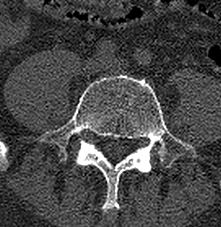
Lumbar spine CT, 5 axial slices.
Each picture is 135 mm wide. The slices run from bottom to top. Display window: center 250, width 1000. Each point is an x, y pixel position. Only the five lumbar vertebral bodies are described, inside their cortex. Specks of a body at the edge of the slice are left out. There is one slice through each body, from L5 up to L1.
Image 1, axial: L5 vertebral body at (121, 106).
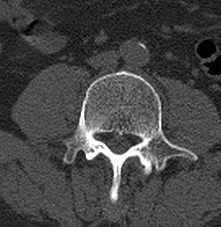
Image 2, axial: L4 vertebral body at (124, 102).
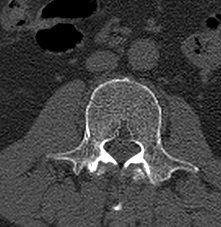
Image 3, axial: L3 vertebral body at (118, 103).
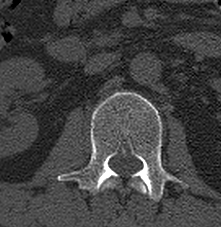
Image 4, axial: L2 vertebral body at (125, 120).
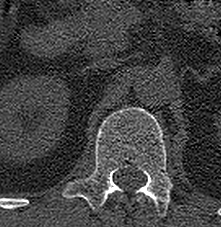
Image 5, axial: L1 vertebral body at (132, 135).
Summary: The cancellous bone measures about 120 HU at L1, 130 HU at L2, 120 HU at L3, 120 HU at L4 and 120 HU at L5.